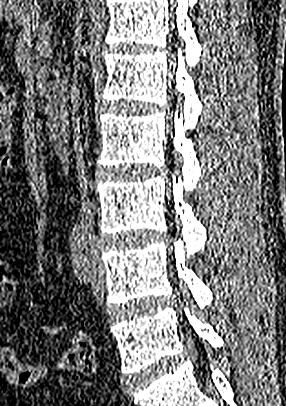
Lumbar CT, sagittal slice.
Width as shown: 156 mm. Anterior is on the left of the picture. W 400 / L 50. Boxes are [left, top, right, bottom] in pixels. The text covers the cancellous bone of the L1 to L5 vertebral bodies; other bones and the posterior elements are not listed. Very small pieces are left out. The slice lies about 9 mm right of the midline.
The slice shows the L1, L2, L3, L4 and L5 vertebral bodies. The cancellous bone measures about 200 HU at L1, 210 HU at L2, 200 HU at L3, 210 HU at L4 and 200 HU at L5.
L1 body: box [105, 54, 164, 104].
Position of the L2 body: box [100, 113, 162, 164].
Position of the L3 body: box [100, 179, 164, 230].
Position of the L4 body: box [105, 244, 169, 301].
The L5 body is at box [113, 310, 181, 371].